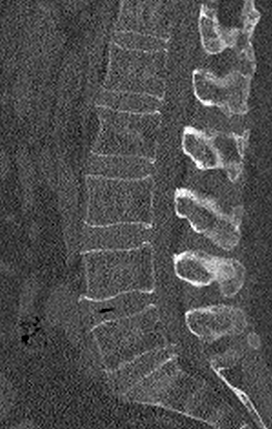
Lumbar spine CT, sagittal slice.
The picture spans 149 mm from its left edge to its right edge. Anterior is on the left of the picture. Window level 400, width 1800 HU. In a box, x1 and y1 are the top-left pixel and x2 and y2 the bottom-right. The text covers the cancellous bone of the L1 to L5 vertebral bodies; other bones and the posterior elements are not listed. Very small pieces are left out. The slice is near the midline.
Findings: The slice shows the L1, L2, L3, L4 and L5 vertebral bodies. Trabecular attenuation: 90 HU at L1, 60 HU at L2, 70 HU at L3, 80 HU at L4 and 60 HU at L5. The angle between the upper endplate of L1 and the lower endplate of L5 is about 30°.
The L1 body is at box x1=105 y1=43 x2=165 y2=96.
Position of the L2 body: box x1=94 y1=107 x2=158 y2=160.
The L3 body is at box x1=87 y1=176 x2=153 y2=226.
The L4 body is at box x1=83 y1=244 x2=153 y2=300.
The L5 body is at box x1=93 y1=305 x2=164 y2=371.